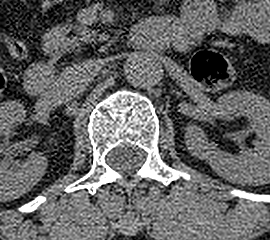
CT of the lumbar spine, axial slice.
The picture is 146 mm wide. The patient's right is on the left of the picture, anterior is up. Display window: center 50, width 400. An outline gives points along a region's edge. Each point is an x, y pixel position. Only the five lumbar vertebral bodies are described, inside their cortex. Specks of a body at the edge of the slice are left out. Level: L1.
Position of the L1 vertebral body: outline (118, 94) (149, 101) (157, 124) (154, 152) (123, 139) (103, 155) (96, 154) (90, 131) (92, 117) (98, 106).
The L1 vertebral body is shown. It measures about 36 mm across and 34 mm from front to back on this slice. The cancellous bone of L1 measures about 130 HU.